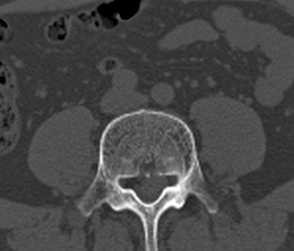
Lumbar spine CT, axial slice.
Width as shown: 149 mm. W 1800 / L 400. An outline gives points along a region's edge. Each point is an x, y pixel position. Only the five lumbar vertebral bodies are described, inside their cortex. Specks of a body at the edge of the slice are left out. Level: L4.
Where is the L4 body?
Outline 142,112 169,116 183,124 193,142 196,171 163,173 155,160 149,159 135,173 113,180 100,177 106,132 122,118.
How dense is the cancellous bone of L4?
The cancellous bone of L4 measures about 120 HU.